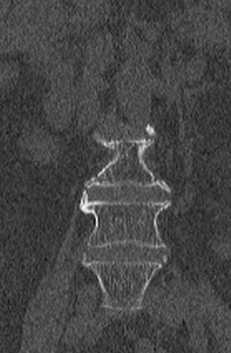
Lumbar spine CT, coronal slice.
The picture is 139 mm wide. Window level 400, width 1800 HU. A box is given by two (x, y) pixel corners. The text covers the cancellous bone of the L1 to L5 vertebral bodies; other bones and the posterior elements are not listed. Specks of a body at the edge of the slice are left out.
Findings: The slice cuts through L3, L4 and L5. The cancellous bone measures about 10 HU at L3, 60 HU at L4 and 50 HU at L5.
L3 vertebral body: box (95, 141)-(156, 185).
Position of the L4 vertebral body: box (91, 202)-(165, 247).
Position of the L5 vertebral body: box (91, 262)-(159, 309).